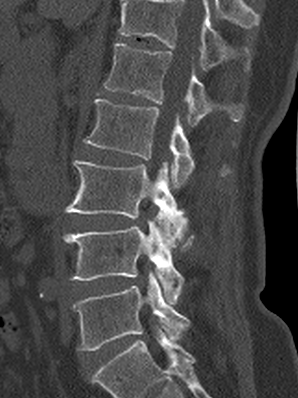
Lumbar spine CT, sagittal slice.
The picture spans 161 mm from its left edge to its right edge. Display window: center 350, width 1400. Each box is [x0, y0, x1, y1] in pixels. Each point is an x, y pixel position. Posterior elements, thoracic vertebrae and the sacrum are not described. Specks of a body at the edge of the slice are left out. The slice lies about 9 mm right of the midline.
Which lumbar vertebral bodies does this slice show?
L1, L2, L3, L4 and L5.
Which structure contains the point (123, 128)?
The L2 vertebral body.
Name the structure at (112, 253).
The L4 vertebral body.
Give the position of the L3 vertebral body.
Box [73, 162, 143, 216].
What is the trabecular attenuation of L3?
Mean attenuation inside L3: about 100 HU.